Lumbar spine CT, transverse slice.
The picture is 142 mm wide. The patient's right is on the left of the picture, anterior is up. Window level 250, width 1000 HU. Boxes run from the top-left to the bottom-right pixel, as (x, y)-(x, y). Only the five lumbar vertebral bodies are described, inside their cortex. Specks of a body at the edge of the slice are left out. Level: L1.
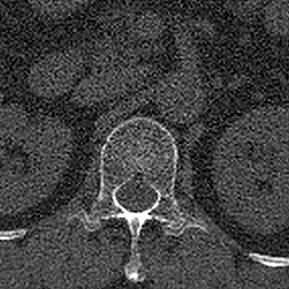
The slice cuts through the L1 vertebral body. Cross-sectional area of the cancellous bone of L1: about 10.0 cm².
L1 body: box (101, 119)-(176, 197).